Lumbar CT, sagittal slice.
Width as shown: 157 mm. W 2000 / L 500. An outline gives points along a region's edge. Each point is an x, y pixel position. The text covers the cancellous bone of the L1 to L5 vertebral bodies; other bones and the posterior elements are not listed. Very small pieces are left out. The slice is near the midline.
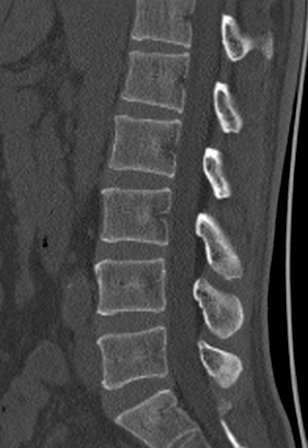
The slice cuts through L1, L2, L3, L4 and L5. Lordosis from the top of L1 to the bottom of L5 measures about 15°. Inside its endplates, L2 is about 26 mm high at the front, 24 mm centrally and 27 mm at the back.
{"body of L1": "outline 134,52 187,55 186,73 174,81 182,90 182,109 123,96", "body of L2": "outline 118,117 132,121 178,123 176,141 160,149 172,157 172,174 111,166 117,143", "body of L3": "outline 105,190 168,192 167,210 151,216 163,222 166,242 104,239", "body of L4": "outline 156,260 162,262 162,309 99,310 100,264", "body of L5": "outline 160,327 163,330 161,352 166,374 136,376 113,388 106,386 101,339 147,333"}